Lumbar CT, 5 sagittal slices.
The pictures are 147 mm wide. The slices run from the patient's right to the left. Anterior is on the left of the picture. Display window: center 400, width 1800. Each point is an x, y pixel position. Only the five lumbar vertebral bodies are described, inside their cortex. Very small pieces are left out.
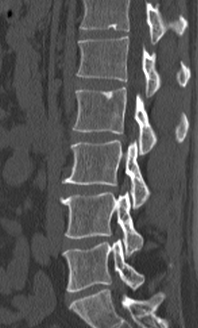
Image 1, 12 mm right of the midline: body of L1 at (102, 58); body of L2 at (96, 112); body of L3 at (95, 162); body of L4 at (89, 215); body of L5 at (88, 267).
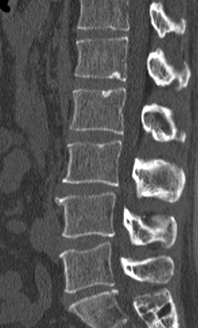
Image 2, 6 mm right of the midline: body of L1 at (101, 58); body of L2 at (94, 110); body of L3 at (89, 162); body of L4 at (84, 214); body of L5 at (83, 268).
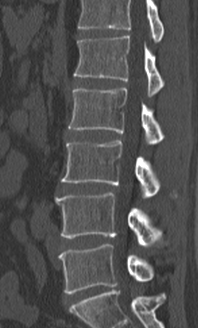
Image 3, near the midline: body of L1 at (106, 57); body of L2 at (93, 109); body of L3 at (88, 162); body of L4 at (83, 214); body of L5 at (84, 268).
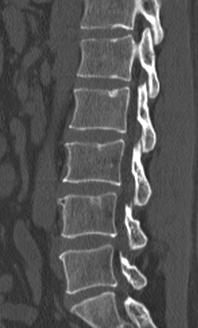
Image 4, 6 mm left of the midline: body of L1 at (102, 58); body of L2 at (96, 108); body of L3 at (88, 161); body of L4 at (83, 214); body of L5 at (85, 268).
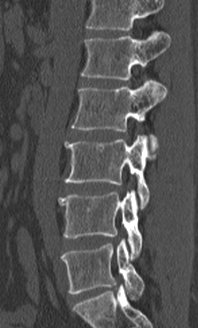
Image 5, 12 mm left of the midline: body of L1 at (111, 58); body of L2 at (100, 108); body of L3 at (92, 162); body of L4 at (87, 215); body of L5 at (90, 268).
Summary: Trabecular attenuation: 150 HU at L1, 150 HU at L2, 140 HU at L3, 140 HU at L4 and 150 HU at L5. The angle from the top of L1 to the bottom of L5 measures less than 10°. Inside its endplates, L2 is about 29 mm high at the front, 27 mm centrally and 32 mm at the back. Inside its endplates, L4 is about 30 mm high at the front, 26 mm centrally and 29 mm at the back.